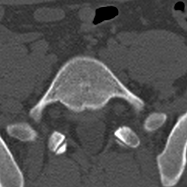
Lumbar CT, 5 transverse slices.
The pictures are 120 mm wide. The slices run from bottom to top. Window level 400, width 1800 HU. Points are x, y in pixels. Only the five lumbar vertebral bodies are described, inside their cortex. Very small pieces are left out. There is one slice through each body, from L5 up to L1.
Image 1, axial: L5 vertebral body at (86, 82).
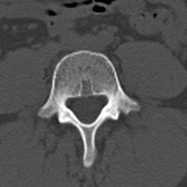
Image 2, axial: L4 vertebral body at (67, 81).
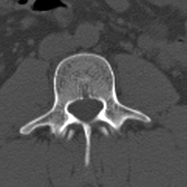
Image 3, axial: L3 vertebral body at (83, 75).
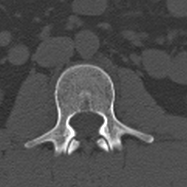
Image 4, axial: L2 vertebral body at (76, 85).
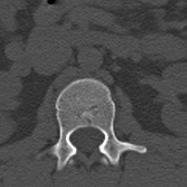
Image 5, axial: L1 vertebral body at (87, 99).
Summary: Trabecular attenuation: 270 HU at L1, 280 HU at L2, 280 HU at L3, 270 HU at L4 and 300 HU at L5.